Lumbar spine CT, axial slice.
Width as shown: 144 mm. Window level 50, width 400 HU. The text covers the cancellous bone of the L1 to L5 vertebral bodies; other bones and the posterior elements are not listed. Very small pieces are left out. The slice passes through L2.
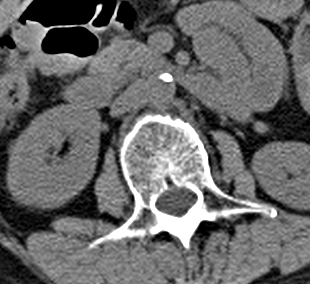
The slice cuts through the L2 vertebral body. Here it is about 41 mm across and 36 mm from front to back. The cancellous bone of L2 measures about 120 HU.